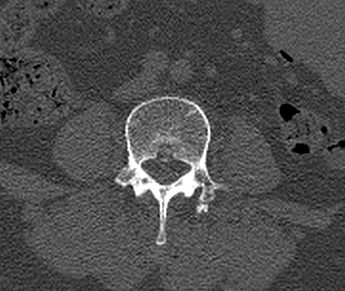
CT of the lumbar spine, transverse slice.
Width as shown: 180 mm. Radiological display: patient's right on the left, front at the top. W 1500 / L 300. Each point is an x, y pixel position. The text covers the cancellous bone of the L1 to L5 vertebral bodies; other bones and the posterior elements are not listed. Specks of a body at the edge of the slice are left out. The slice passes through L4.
- The L4 vertebral body is shown.
- It measures about 42 mm across and 33 mm from front to back on this slice.
The body of L4 is at (179, 124).